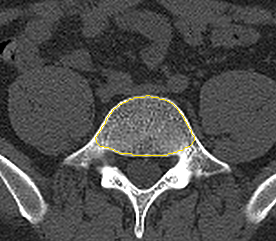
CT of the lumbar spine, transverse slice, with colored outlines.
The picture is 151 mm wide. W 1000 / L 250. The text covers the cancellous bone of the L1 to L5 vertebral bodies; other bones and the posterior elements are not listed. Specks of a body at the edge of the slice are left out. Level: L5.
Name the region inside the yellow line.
The L5 vertebral body.